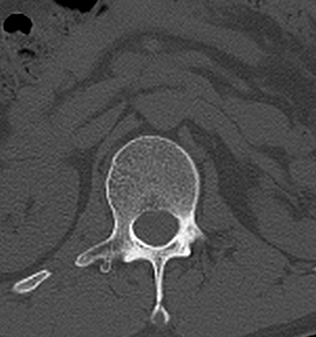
CT of the lumbar spine, axial slice.
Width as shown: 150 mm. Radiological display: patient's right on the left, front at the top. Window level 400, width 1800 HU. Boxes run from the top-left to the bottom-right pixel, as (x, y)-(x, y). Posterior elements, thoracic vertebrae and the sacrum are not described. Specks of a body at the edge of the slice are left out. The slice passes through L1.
Findings: The slice cuts through the L1 vertebral body. It measures about 41 mm across and 41 mm from front to back on this slice. Mean attenuation inside L1: about 190 HU.
Position of the L1 vertebral body: box (109, 138)-(196, 224).